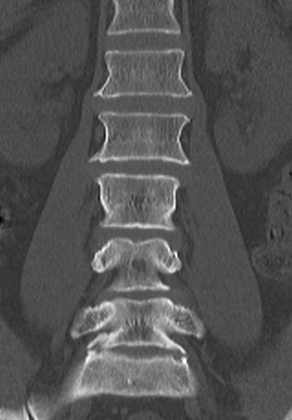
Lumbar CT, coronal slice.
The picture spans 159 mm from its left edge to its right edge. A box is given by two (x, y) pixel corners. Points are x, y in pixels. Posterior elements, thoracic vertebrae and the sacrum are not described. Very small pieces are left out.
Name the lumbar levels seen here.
L1, L2, L3, L4 and L5.
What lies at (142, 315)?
The L5 vertebral body.
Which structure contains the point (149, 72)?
The L1 vertebral body.
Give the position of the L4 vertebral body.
Box (100, 240)-(130, 267); box (141, 240)-(176, 268); box (141, 281)-(157, 287).